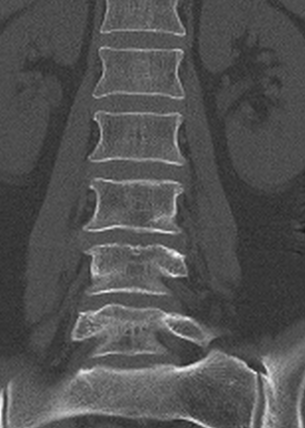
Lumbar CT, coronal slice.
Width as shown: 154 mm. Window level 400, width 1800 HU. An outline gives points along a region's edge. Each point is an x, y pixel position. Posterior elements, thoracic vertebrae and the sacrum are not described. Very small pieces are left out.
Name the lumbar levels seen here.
L1, L2, L3, L4 and L5.
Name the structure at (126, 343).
The L5 vertebral body.
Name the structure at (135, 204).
The L3 vertebral body.
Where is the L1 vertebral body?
Outline 103,48 179,51 174,73 182,97 124,91 96,97 94,92 105,70 100,51.
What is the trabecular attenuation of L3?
The cancellous bone of L3 measures about 120 HU.